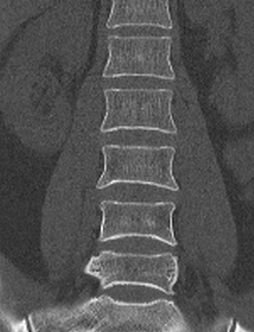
Lumbar spine CT, coronal slice.
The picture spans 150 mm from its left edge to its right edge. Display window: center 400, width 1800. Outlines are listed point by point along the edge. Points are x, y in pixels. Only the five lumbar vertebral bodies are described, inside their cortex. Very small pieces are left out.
Findings: The slice shows the L1, L2, L3, L4 and L5 vertebral bodies. The cancellous bone measures about 190 HU at L1, 160 HU at L2, 160 HU at L3, 170 HU at L4 and 190 HU at L5.
The body of L1 is at outline 111,37 169,38 167,61 174,77 167,79 152,74 116,74 106,77 104,74 111,59.
Body of L2: outline 108,91 169,92 174,133 149,126 119,126 104,132.
Position of the body of L3: outline 106,146 170,147 174,151 170,175 175,189 140,181 112,181 99,187 108,165.
Body of L4: outline 107,201 135,204 170,202 173,205 170,213 170,233 173,243 158,235 139,233 123,233 104,239 103,204.
The body of L5 is at outline 109,254 170,255 175,262 174,281 170,285 170,290 143,282 114,282 105,285 105,279 96,269 96,261 102,255.